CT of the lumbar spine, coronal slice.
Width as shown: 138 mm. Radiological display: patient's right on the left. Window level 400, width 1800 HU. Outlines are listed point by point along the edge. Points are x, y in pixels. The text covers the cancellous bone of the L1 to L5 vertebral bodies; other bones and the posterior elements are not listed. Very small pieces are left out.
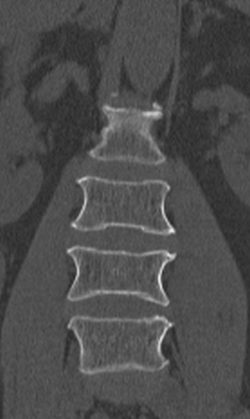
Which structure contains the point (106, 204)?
The L3 vertebral body.
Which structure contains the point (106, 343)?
The L5 vertebral body.
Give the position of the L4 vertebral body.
Outline 73,249 124,254 165,252 171,259 160,269 159,284 166,304 137,292 111,290 71,299 79,276.
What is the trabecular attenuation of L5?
The cancellous bone of L5 measures about 110 HU.